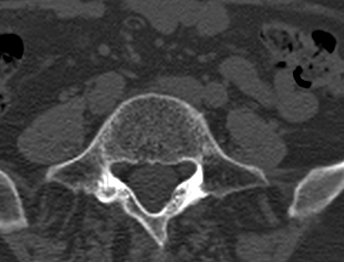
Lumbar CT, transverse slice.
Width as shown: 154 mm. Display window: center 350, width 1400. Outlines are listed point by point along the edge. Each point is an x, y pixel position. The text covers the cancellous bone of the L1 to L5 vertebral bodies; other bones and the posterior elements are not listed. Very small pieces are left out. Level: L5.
- The slice cuts through the L5 vertebral body.
- It measures about 56 mm across and 29 mm from front to back on this slice.
Body of L5: outline 152,95 181,102 191,110 216,153 208,161 94,160 92,144 122,107.